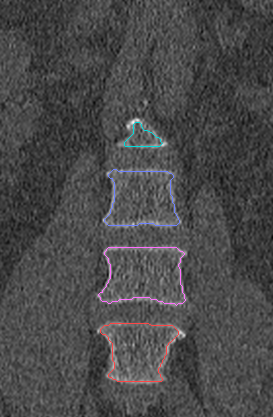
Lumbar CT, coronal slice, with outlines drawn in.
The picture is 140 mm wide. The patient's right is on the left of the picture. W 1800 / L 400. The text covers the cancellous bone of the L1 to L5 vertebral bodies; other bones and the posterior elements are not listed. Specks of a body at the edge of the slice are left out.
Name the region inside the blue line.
The body of L3. The cancellous bone of L3 measures about 120 HU.
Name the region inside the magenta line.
The body of L4. Trabecular attenuation at L4 is about 140 HU.
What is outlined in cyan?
The body of L2.
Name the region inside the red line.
The body of L5. The cancellous bone of L5 measures about 150 HU.